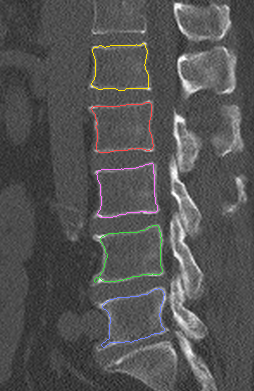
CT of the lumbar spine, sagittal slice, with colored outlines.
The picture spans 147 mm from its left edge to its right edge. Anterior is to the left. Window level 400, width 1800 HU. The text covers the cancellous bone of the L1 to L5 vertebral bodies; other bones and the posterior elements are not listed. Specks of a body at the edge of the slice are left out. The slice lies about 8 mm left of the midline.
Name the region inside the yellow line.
The cancellous bone of the L1 vertebral body. Mean attenuation inside L1: about 100 HU.
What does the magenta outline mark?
The L3 vertebral body. Mean attenuation inside L3: about 100 HU.
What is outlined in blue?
The cancellous bone of the L5 vertebral body.
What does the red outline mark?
The cancellous bone of the L2 vertebral body.
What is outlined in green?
The L4 vertebral body. Trabecular attenuation at L4 is about 100 HU.